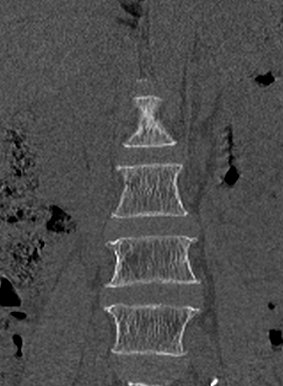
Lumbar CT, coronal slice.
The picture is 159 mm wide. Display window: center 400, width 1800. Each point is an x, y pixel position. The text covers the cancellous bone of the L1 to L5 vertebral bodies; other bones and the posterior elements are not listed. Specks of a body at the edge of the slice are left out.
L2 vertebral body, in 2 parts: (149, 137); (150, 98).
The L3 vertebral body is at (151, 190).
Position of the L4 vertebral body: (142, 259).
Position of the L5 vertebral body: (144, 329).
The slice shows the L2, L3, L4 and L5 vertebral bodies. The cancellous bone measures about 100 HU at L3, 60 HU at L4 and 80 HU at L5.